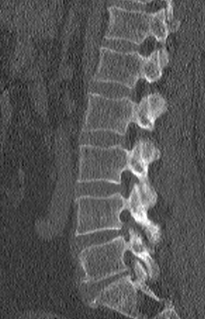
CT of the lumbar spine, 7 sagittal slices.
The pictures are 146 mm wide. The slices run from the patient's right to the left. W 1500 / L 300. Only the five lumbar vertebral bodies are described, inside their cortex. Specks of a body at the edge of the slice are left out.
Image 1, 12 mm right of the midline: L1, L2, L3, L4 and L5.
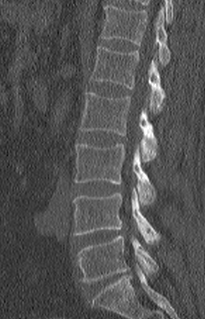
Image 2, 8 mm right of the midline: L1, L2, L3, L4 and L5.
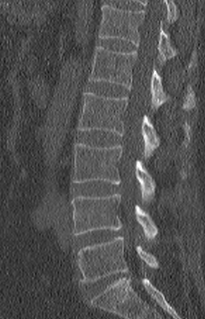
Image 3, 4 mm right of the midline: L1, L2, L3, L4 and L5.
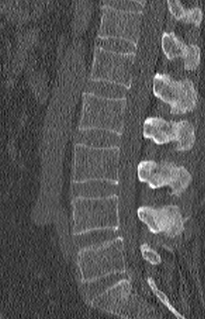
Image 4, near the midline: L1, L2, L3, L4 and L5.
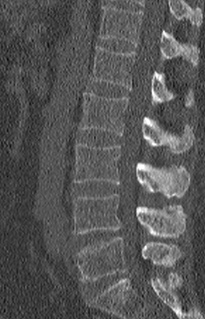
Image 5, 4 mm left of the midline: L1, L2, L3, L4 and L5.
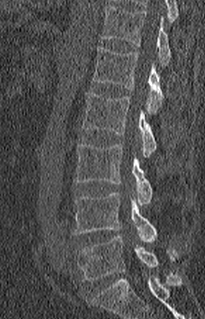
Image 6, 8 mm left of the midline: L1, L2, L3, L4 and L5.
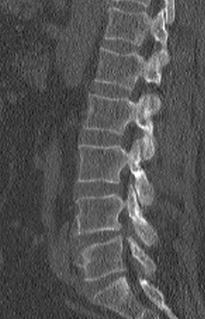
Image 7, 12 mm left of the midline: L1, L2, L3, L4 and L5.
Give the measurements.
- Trabecular attenuation: 100 HU at L1, 90 HU at L2, 90 HU at L3, 100 HU at L4 and 100 HU at L5.
- The angle between the upper endplate of L1 and the lower endplate of L5 is about 20°.
- Inside its endplates, L5 is about 23 mm high at the front, 22 mm centrally and 23 mm at the back.
- Inside its endplates, L1 is about 24 mm high at the front, 21 mm centrally and 24 mm at the back.